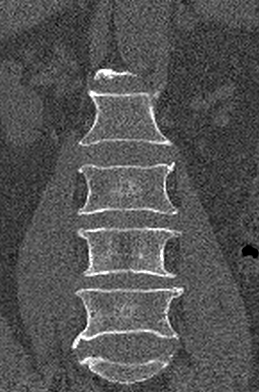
CT of the lumbar spine, coronal slice.
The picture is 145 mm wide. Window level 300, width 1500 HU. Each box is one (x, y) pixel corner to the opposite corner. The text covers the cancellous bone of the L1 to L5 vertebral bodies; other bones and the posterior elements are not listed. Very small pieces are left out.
The L2 body is at box (82, 94) to (166, 144).
Position of the L3 body: box (82, 166) to (174, 214).
L4 body: box (82, 230) to (178, 275).
L5 body: box (78, 291) to (178, 337).
Lumbar vertebral bodies on this slice: L2, L3, L4 and L5.